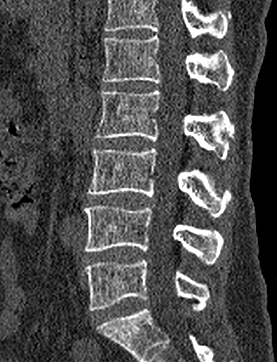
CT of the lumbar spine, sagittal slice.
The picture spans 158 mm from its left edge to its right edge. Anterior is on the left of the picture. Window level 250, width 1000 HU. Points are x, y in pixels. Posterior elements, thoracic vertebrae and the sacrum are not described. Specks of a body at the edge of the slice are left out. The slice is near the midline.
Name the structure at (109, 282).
The L5 body.
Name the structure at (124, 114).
The L2 body.
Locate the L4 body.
(107, 226).
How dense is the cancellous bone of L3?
The cancellous bone of L3 measures about 170 HU.
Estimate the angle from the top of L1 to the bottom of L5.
Lordosis from the top of L1 to the bottom of L5 measures about 20°.